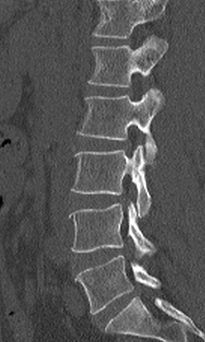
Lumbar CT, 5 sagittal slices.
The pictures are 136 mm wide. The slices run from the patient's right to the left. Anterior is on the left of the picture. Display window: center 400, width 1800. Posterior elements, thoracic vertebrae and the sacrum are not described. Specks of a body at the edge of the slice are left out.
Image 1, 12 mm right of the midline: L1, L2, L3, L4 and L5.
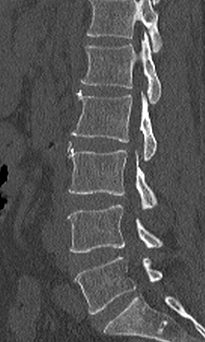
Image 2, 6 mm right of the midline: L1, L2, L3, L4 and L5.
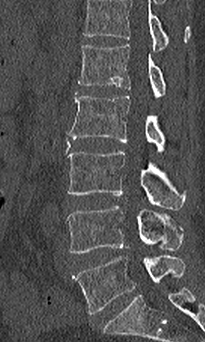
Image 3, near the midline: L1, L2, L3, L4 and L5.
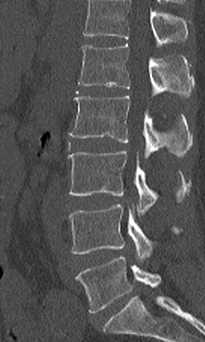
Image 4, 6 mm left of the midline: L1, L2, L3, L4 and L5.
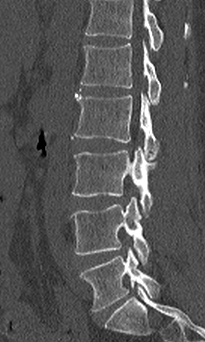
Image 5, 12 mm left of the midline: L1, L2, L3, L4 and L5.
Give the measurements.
Trabecular attenuation: 160 HU at L1, 150 HU at L2, 150 HU at L3, 150 HU at L4 and 160 HU at L5. The angle between the upper endplate of L1 and the lower endplate of L5 is about 35°. Heights of L1 within the cortex: about 26 mm anterior, 23 mm central, 27 mm posterior. Heights of L2 within the cortex: about 26 mm anterior, 24 mm central, 28 mm posterior.